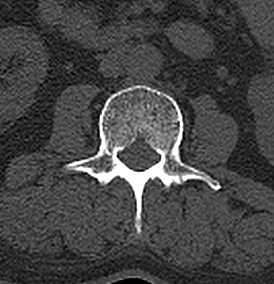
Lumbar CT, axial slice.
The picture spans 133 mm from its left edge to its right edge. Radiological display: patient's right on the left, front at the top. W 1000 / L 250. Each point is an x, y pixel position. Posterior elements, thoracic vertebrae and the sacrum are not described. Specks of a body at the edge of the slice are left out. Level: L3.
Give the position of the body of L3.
(138, 110).
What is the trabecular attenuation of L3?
Trabecular attenuation at L3 is about 170 HU.